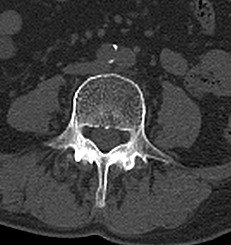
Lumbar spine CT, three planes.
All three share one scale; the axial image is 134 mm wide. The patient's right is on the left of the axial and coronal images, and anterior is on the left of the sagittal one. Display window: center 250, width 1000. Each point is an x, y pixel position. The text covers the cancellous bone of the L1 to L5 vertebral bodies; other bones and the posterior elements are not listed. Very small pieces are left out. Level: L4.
Image 1, axial: body of L4 at (111, 100).
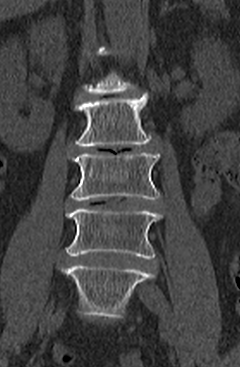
Image 2, coronal: body of L2 at (115, 122); body of L3 at (108, 176); body of L4 at (122, 231); body of L5 at (104, 290).
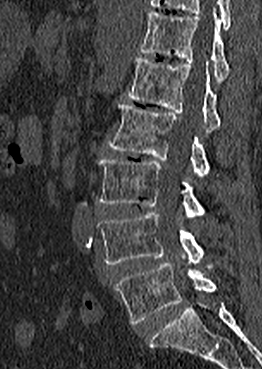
Image 3, sagittal: body of L1 at (162, 83); body of L2 at (139, 132); body of L3 at (124, 182); body of L4 at (124, 238); body of L5 at (146, 292).
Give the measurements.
Summary: Trabecular attenuation: 110 HU at L1, 100 HU at L2, 90 HU at L3, 70 HU at L4 and 120 HU at L5. Lordosis from the top of L1 to the bottom of L5 measures about 35°. Inside its endplates, L3 is about 24 mm high at the front, 21 mm centrally and 24 mm at the back. Heights of L1 within the cortex: about 22 mm anterior, 20 mm central, 26 mm posterior.